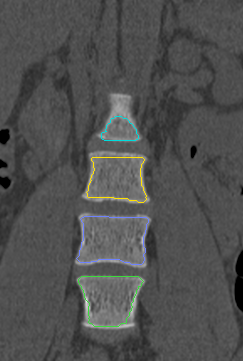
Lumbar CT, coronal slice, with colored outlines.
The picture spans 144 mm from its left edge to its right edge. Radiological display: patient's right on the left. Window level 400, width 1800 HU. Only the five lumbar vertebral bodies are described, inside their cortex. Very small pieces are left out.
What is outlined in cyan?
The cancellous bone of the L2 vertebral body.
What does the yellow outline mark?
The L3 vertebral body.
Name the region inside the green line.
The cancellous bone of the L5 vertebral body. Mean attenuation inside L5: about 270 HU.
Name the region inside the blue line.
The L4 vertebral body. Mean attenuation inside L4: about 250 HU.